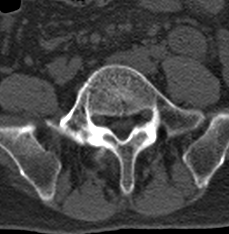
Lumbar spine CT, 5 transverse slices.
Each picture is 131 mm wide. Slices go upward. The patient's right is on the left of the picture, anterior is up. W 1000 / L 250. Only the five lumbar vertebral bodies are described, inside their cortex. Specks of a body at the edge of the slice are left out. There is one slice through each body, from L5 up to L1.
Image 1, axial: L5, about 140 HU.
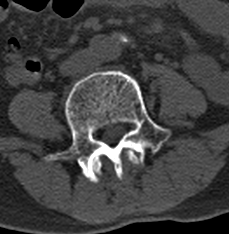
Image 2, axial: L4, about 120 HU.
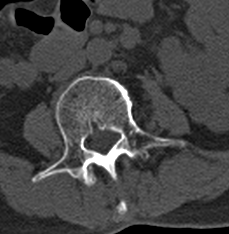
Image 3, axial: L3, about 110 HU.
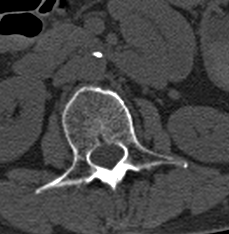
Image 4, axial: L2, about 110 HU.
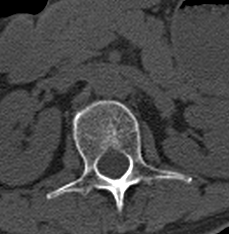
Image 5, axial: L1, about 130 HU.
Trabecular attenuation: 110 HU at L1, 110 HU at L2, 100 HU at L3, 120 HU at L4 and 120 HU at L5.